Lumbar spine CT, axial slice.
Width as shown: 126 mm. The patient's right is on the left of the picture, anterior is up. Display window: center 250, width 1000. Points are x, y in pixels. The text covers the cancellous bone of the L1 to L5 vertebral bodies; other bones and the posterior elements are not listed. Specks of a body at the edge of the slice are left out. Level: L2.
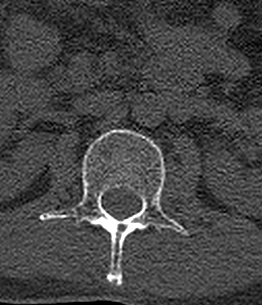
Findings: The L2 vertebral body is shown. Here it is about 38 mm across and 34 mm from front to back. Trabecular attenuation at L2 is about 110 HU.
Position of the body of L2: (123, 158).